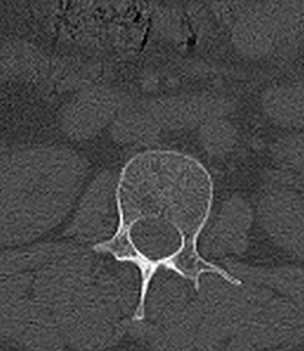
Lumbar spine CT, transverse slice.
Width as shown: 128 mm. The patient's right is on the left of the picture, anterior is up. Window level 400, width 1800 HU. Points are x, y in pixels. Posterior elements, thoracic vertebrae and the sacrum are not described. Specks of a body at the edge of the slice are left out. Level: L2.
The L2 vertebral body is shown. The cancellous bone of L2 covers about 9.8 cm² here.
{"L2 body": "(160, 182)"}